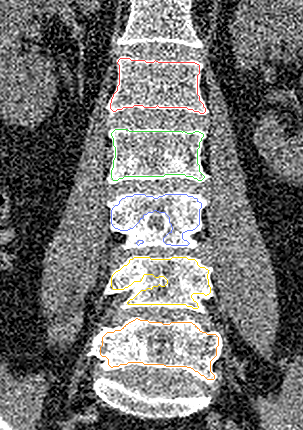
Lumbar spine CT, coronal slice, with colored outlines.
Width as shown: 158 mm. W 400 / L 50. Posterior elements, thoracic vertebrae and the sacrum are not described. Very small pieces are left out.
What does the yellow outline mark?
The L4 vertebral body.
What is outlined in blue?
The cancellous bone of the L3 vertebral body. The cancellous bone of L3 measures about 180 HU.
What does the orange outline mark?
The cancellous bone of the L5 vertebral body. Trabecular attenuation at L5 is about 150 HU.
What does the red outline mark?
The L1 vertebral body. Mean attenuation inside L1: about 100 HU.
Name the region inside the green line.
The cancellous bone of the L2 vertebral body. Trabecular attenuation at L2 is about 120 HU.